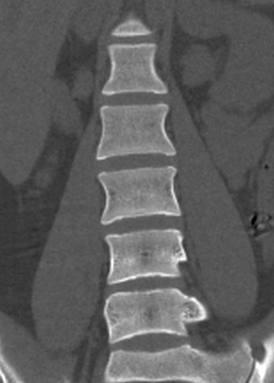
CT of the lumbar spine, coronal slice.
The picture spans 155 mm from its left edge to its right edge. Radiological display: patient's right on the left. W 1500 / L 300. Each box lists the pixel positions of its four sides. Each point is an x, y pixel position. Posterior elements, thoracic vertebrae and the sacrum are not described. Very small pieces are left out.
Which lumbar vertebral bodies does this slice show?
L1, L2, L3, L4 and L5.
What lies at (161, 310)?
The L5 body.
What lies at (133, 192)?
The L3 body.
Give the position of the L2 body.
Box left=99, top=106, right=173, bottom=158.
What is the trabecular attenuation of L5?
The cancellous bone of L5 measures about 340 HU.